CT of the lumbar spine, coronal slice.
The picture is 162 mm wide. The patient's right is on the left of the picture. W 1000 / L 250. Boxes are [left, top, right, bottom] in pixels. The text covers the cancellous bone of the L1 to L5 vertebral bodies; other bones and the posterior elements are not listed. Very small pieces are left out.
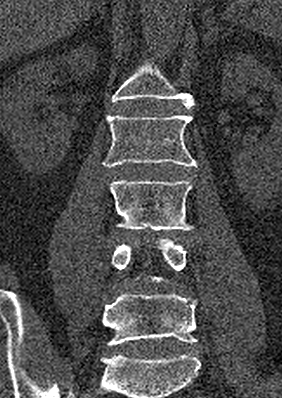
Position of the body of L1: box [116, 72, 176, 99].
Position of the body of L2: box [105, 118, 192, 165].
Body of L3, in 2 parts: box [114, 182, 189, 227]; box [131, 219, 140, 227].
The body of L4 appears in 2 pieces: box [118, 253, 127, 260]; box [168, 248, 184, 265].
Body of L5: box [109, 296, 192, 340].
Lumbar vertebral bodies on this slice: L1, L2, L3, L4 and L5. Trabecular attenuation: 110 HU at L1, 130 HU at L2, 170 HU at L3 and 160 HU at L5.